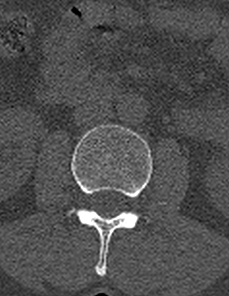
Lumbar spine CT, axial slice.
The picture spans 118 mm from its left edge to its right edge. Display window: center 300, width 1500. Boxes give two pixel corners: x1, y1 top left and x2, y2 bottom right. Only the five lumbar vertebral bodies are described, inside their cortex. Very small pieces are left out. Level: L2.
The L2 vertebral body is shown. It measures about 40 mm across and 35 mm from front to back on this slice. Mean attenuation inside L2: about 150 HU.
L2 vertebral body: box x1=73 y1=125 x2=150 y2=193.